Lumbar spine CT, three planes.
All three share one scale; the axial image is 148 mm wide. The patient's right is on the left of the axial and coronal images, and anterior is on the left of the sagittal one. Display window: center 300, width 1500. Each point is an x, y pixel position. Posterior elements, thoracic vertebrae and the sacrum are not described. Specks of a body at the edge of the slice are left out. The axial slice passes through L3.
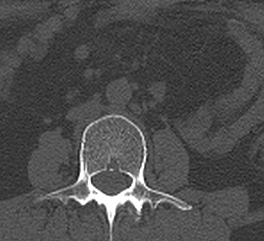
Image 1, axial: L3 vertebral body at (113, 139).
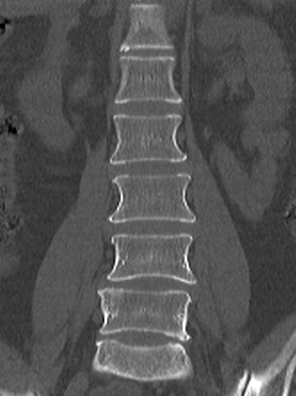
Image 2, coronal: L1 vertebral body at (145, 79); L2 vertebral body at (140, 138); L3 vertebral body at (154, 197); L4 vertebral body at (142, 254); L5 vertebral body at (149, 311).
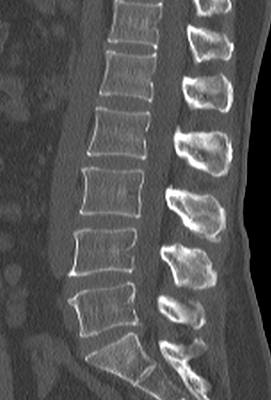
Image 3, sagittal: L1 vertebral body at (129, 76); L2 vertebral body at (117, 134); L3 vertebral body at (108, 192); L4 vertebral body at (98, 249); L5 vertebral body at (99, 309).
- Trabecular attenuation: 150 HU at L1, 140 HU at L2, 130 HU at L3, 130 HU at L4 and 130 HU at L5.
- Lordosis from the top of L1 to the bottom of L5 measures about 20°.
- Inside its endplates, L1 is about 24 mm high at the front, 22 mm centrally and 24 mm at the back.
- Inside its endplates, L4 is about 25 mm high at the front, 21 mm centrally and 24 mm at the back.